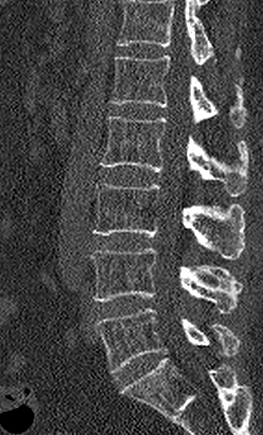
Lumbar CT, sagittal slice.
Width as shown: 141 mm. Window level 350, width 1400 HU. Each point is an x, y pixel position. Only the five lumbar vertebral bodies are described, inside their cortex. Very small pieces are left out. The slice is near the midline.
The slice shows the L1, L2, L3, L4 and L5 vertebral bodies. Lordosis from the top of L1 to the bottom of L5 measures about 25°. Heights of L3 within the cortex: about 26 mm anterior, 22 mm central, 24 mm posterior.
Body of L1: (136, 80).
Position of the body of L2: (131, 142).
Position of the body of L3: (120, 209).
The body of L4 is at (117, 273).
The body of L5 is at (126, 336).